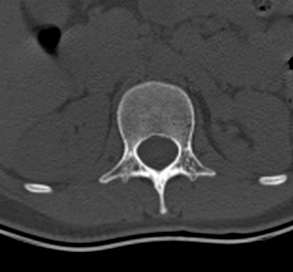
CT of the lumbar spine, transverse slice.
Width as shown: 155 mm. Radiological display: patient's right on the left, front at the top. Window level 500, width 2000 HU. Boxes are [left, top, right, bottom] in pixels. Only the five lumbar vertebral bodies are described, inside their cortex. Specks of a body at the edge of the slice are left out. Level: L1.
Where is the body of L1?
Box [120, 84, 192, 149].
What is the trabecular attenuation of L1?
Trabecular attenuation at L1 is about 260 HU.